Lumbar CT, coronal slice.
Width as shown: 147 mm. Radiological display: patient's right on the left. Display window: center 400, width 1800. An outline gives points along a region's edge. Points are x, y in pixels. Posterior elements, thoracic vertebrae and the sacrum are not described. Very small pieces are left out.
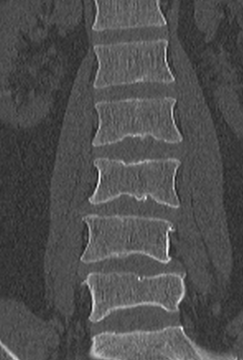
- Lumbar vertebral bodies on this slice: L1, L2, L3, L4 and L5.
- Trabecular attenuation: 150 HU at L1, 160 HU at L2, 130 HU at L3, 140 HU at L4 and 170 HU at L5.
Position of the body of L1: outline 149,41 166,41 165,63 172,77 170,82 139,80 95,86 100,69 97,46.
Position of the body of L2: outline 130,99 174,99 171,118 179,141 128,135 94,145 101,121 97,104.
Position of the body of L3: outline 97,160 113,160 123,164 176,160 178,163 173,175 173,190 178,205 172,206 148,195 143,198 120,195 101,203 93,203 92,198 100,183 100,170 95,164.
The body of L4 is at outline 89,216 149,217 166,221 170,225 166,233 168,259 161,261 147,252 130,251 84,262 82,259 92,238 92,231 86,218.
The body of L5 is at outline 94,273 130,273 139,278 175,273 181,276 181,296 175,310 154,302 123,304 93,322 94,295 89,277.